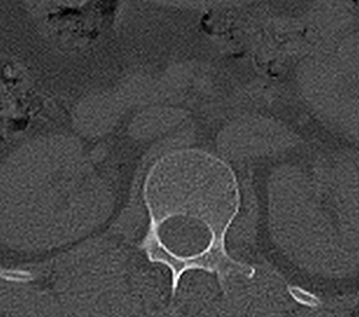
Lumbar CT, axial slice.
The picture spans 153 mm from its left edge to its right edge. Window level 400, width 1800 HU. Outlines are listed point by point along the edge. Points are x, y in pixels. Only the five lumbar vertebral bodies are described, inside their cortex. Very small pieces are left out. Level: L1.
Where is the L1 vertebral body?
Outline 183,151 212,156 234,176 238,206 219,236 188,212 158,221 151,215 146,191 152,170.
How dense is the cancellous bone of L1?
Trabecular attenuation at L1 is about 110 HU.